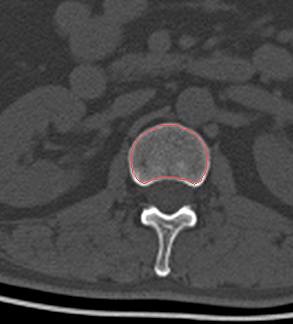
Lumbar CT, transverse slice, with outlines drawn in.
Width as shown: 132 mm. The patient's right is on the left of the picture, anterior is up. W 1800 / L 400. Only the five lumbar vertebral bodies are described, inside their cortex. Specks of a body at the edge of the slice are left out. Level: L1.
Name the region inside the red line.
The cancellous bone of the body of L1. Mean attenuation inside L1: about 180 HU.